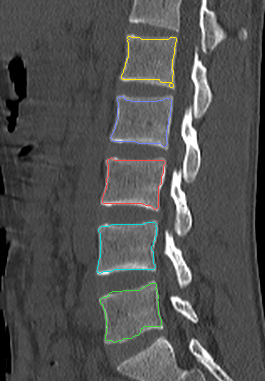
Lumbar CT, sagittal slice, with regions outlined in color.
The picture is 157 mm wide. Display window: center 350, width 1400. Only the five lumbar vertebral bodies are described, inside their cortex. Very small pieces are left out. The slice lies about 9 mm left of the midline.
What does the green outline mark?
The cancellous bone of the L5 body. Trabecular attenuation at L5 is about 220 HU.
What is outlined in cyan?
The L4 body.
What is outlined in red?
The cancellous bone of the L3 body.
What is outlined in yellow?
The cancellous bone of the L1 body.
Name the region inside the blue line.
The cancellous bone of the L2 body. The cancellous bone of L2 measures about 210 HU.